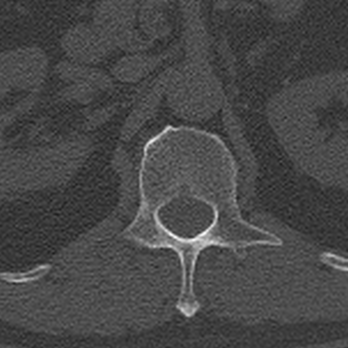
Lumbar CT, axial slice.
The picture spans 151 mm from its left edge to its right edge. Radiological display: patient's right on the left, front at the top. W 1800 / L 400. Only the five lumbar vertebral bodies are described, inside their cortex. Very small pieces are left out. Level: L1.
Findings: The L1 vertebral body is shown. It measures about 40 mm across and 37 mm from front to back on this slice. The cancellous bone of L1 measures about 100 HU.